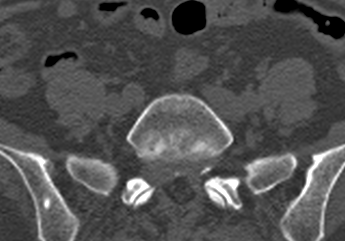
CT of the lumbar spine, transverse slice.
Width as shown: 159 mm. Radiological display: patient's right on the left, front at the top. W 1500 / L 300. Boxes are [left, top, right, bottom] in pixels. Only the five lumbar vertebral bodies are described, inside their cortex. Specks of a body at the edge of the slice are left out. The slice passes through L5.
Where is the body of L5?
Box [130, 97, 230, 151].
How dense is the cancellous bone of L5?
Trabecular attenuation at L5 is about 150 HU.